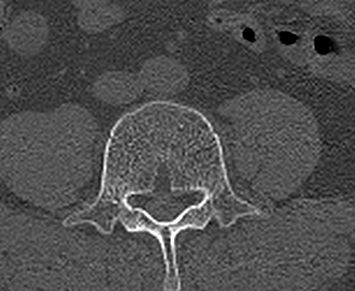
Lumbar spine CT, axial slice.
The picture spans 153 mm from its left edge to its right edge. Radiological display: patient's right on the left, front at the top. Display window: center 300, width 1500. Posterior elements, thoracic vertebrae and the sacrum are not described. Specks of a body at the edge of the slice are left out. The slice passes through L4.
The slice cuts through the L4 vertebral body. The cancellous bone of L4 covers about 15.1 cm² here. The cancellous bone of L4 measures about 90 HU.